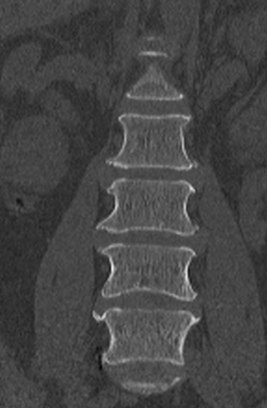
Lumbar CT, coronal slice.
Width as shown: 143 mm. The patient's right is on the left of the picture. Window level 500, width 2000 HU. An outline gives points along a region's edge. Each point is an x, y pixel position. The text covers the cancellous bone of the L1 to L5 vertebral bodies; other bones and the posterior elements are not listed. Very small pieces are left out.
Lumbar vertebral bodies on this slice: L1, L2, L3, L4 and L5. Trabecular attenuation: 150 HU at L2, 150 HU at L3, 160 HU at L4 and 200 HU at L5.
L1 vertebral body: outline 154,77 166,88 179,94 179,98 131,98 129,96 137,86.
L2 vertebral body: outline 125,115 147,119 185,117 181,128 181,141 184,155 190,165 131,166 110,162 111,158 119,157 124,150 127,130 121,118.
Position of the L3 vertebral body: outline 121,180 184,182 190,189 184,202 184,213 194,231 189,234 161,229 126,229 116,232 102,227 117,208 117,197 110,188.
Position of the L4 vertebral body: outline 108,247 172,247 190,251 192,254 184,276 193,292 193,299 184,300 166,290 152,290 140,285 112,296 104,295 114,272 111,258 104,250.
L5 vertebral body: outline 112,310 191,315 192,322 185,331 180,346 181,362 162,358 126,358 110,364 107,354 112,350 114,338 109,324 102,321.